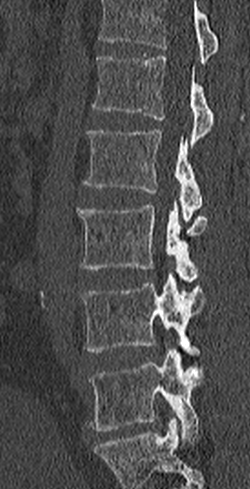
Lumbar CT, sagittal slice.
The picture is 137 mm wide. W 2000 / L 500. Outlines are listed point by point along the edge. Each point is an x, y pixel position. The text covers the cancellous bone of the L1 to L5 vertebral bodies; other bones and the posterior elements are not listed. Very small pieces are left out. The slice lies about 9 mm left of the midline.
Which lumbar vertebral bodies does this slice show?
L1, L2, L3, L4 and L5.
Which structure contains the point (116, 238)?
The L3 body.
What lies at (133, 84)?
The L1 body.
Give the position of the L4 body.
Outline 148,285 153,288 156,305 149,327 153,343 89,349 89,311 82,294 127,293.
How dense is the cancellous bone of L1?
Trabecular attenuation at L1 is about 140 HU.